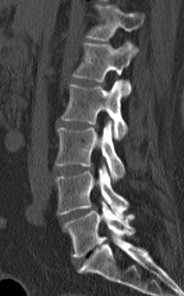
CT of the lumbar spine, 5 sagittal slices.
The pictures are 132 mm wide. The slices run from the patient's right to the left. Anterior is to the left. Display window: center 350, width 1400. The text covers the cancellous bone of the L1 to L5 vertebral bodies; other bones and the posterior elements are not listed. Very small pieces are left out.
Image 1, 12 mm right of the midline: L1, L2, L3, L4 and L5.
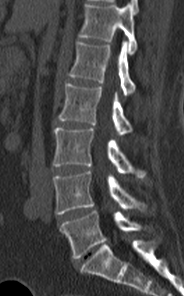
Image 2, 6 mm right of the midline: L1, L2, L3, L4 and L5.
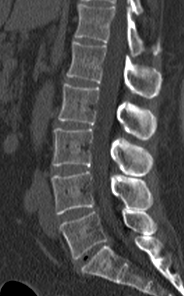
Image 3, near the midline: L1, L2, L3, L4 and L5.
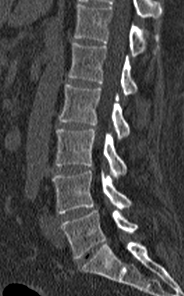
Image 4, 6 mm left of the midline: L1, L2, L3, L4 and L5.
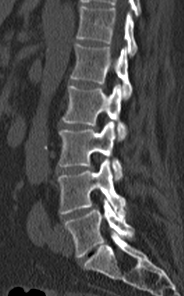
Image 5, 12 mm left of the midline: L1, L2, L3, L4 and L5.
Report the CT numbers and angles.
Summary: Trabecular attenuation: 150 HU at L1, 160 HU at L2, 160 HU at L3, 160 HU at L4 and 170 HU at L5. Lordosis from the top of L1 to the bottom of L5 measures about 35°. Heights of L3 within the cortex: about 25 mm anterior, 23 mm central, 24 mm posterior. Inside its endplates, L5 is about 26 mm high at the front, 20 mm centrally and 21 mm at the back.